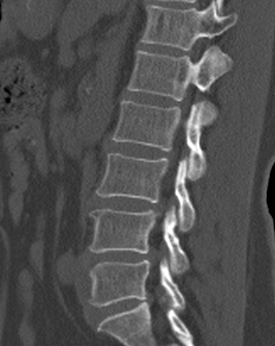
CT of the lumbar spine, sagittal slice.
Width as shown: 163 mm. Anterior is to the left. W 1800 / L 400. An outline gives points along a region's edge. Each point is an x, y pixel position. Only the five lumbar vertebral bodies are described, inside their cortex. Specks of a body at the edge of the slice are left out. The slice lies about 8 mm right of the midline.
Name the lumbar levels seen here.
L1, L2, L3, L4 and L5.
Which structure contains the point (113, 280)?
The L5 vertebral body.
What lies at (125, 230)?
The L4 vertebral body.
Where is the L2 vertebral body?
Outline 124,103 141,108 177,110 176,120 169,132 167,149 143,142 115,140 123,116.
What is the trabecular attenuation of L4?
Trabecular attenuation at L4 is about 160 HU.